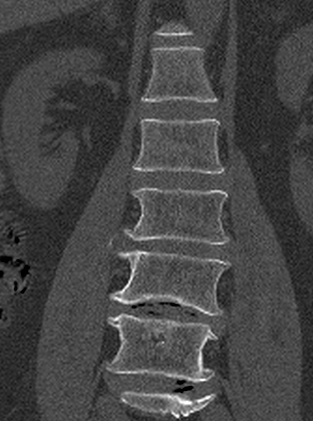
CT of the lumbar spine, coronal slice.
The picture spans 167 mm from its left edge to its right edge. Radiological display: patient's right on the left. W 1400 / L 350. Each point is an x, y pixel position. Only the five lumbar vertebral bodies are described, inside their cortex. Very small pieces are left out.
The slice cuts through L1, L2, L3, L4 and L5. The cancellous bone measures about 110 HU at L1, 100 HU at L2, 80 HU at L3, 80 HU at L4 and 90 HU at L5.
The body of L1 is at (178, 75).
The body of L2 is at (179, 145).
Body of L3: (185, 214).
The body of L4 is at (192, 280).
The body of L5 is at (172, 348).